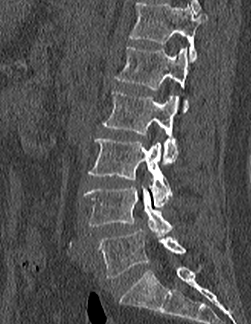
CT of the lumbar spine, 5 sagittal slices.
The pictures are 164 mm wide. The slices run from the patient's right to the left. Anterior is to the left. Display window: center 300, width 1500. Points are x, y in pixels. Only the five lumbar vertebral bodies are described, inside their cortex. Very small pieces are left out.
Image 1, 12 mm right of the midline: L1 body at (146, 67); L2 body at (131, 112); L3 body at (116, 157); L4 body at (109, 205); L5 body at (120, 252).
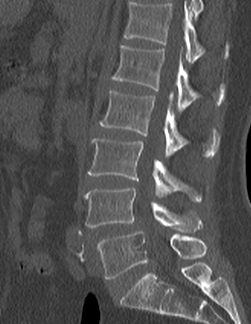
Image 2, 6 mm right of the midline: L1 body at (142, 66); L2 body at (125, 111); L3 body at (112, 156); L4 body at (106, 205); L5 body at (119, 253).
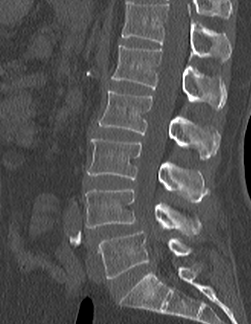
Image 3, near the midline: L1 body at (135, 65); L2 body at (123, 111); L3 body at (109, 156); L4 body at (103, 207); L5 body at (120, 253).
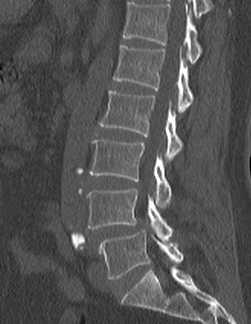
Image 4, 6 mm left of the midline: L1 body at (142, 66); L2 body at (125, 111); L3 body at (119, 158); L4 body at (107, 207); L5 body at (122, 253).
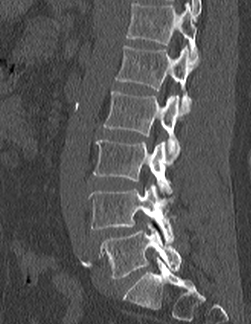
Image 5, 12 mm left of the midline: L1 body at (146, 66); L2 body at (136, 113); L3 body at (116, 158); L4 body at (111, 208); L5 body at (127, 253).
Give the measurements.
Summary: The cancellous bone measures about 130 HU at L1, 130 HU at L2, 120 HU at L3, 120 HU at L4 and 130 HU at L5. Lordosis from the top of L1 to the bottom of L5 measures about 25°. Inside its endplates, L5 is about 25 mm high at the front, 19 mm centrally and 20 mm at the back. Inside its endplates, L1 is about 22 mm high at the front, 20 mm centrally and 24 mm at the back.